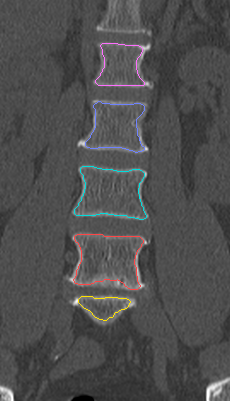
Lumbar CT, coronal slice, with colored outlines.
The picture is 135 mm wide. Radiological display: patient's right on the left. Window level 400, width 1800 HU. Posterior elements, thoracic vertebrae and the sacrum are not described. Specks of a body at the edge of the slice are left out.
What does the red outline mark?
The L4 body. Mean attenuation inside L4: about 120 HU.
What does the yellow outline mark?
The cancellous bone of the L5 body.
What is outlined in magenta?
The L1 body.
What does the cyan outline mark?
The L3 body. Mean attenuation inside L3: about 120 HU.
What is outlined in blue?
The L2 body. The cancellous bone of L2 measures about 120 HU.